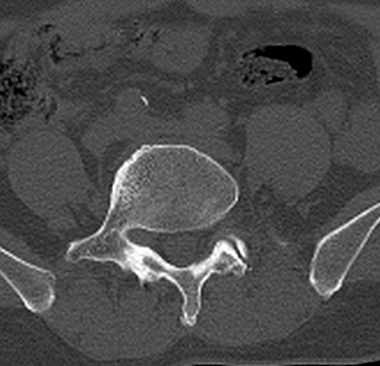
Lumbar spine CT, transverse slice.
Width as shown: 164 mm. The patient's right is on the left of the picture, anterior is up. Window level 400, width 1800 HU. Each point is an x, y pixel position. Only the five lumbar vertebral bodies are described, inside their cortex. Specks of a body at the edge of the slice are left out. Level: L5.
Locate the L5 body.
(170, 187).
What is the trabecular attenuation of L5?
The cancellous bone of L5 measures about 200 HU.